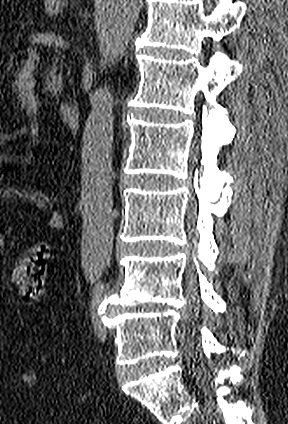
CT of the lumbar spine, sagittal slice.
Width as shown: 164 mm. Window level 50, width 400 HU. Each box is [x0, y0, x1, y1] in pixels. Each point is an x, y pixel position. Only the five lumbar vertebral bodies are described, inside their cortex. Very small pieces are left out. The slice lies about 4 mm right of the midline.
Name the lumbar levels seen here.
L1, L2, L3, L4 and L5.
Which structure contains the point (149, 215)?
The body of L3.
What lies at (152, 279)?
The body of L4.
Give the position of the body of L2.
Box [126, 121, 191, 176].
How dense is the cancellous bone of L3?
Trabecular attenuation at L3 is about 100 HU.
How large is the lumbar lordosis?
The angle between the upper endplate of L1 and the lower endplate of L5 is about 10°.